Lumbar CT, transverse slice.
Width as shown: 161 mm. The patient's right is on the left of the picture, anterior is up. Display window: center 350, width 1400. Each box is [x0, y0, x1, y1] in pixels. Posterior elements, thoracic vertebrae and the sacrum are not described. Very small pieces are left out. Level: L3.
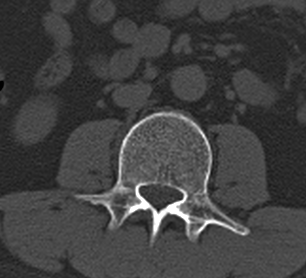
The slice cuts through the L3 vertebral body. It measures about 47 mm across and 43 mm from front to back on this slice.
{"L3 vertebral body": "box [121, 115, 210, 196]"}